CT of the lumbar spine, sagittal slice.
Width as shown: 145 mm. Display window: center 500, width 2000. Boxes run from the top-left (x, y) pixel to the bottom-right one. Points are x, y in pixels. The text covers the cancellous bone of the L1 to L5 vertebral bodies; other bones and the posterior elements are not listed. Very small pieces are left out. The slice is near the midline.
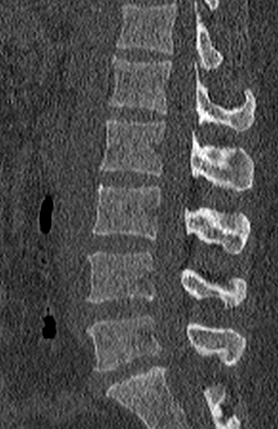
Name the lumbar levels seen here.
L1, L2, L3, L4 and L5.
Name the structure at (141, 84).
The body of L1.
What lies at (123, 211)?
The body of L3.
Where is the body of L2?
Box (103, 122) to (162, 174).
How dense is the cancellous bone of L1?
Trabecular attenuation at L1 is about 230 HU.